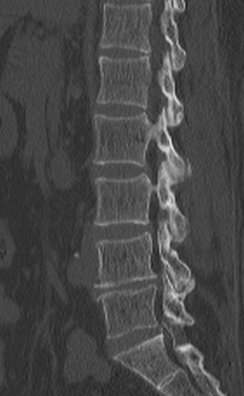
Lumbar spine CT, sagittal slice.
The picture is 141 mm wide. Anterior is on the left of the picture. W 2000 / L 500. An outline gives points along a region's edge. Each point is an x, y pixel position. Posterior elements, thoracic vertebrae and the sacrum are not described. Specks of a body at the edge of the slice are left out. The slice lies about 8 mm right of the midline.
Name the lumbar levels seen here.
L1, L2, L3, L4 and L5.
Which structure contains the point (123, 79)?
The L1 body.
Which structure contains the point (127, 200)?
The L3 body.
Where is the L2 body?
Outline (97, 116) (114, 119) (145, 116) (147, 128) (142, 164) (133, 161) (96, 162) (99, 149).
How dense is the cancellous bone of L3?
Trabecular attenuation at L3 is about 110 HU.